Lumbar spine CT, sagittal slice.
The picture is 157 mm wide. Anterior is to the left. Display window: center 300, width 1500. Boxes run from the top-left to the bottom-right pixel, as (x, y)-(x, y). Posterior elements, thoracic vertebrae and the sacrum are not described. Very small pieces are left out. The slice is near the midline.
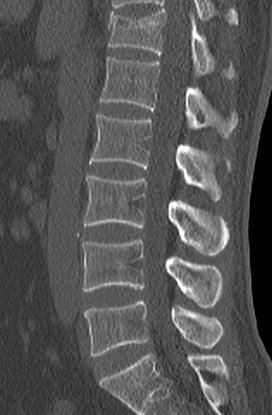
L1 vertebral body: box (101, 58)-(157, 107).
The L2 vertebral body is at box (93, 115)-(150, 165).
Position of the L3 vertebral body: box (86, 176)-(145, 225).
The L4 vertebral body is at box (84, 242)-(143, 290).
L5 vertebral body: box (87, 304)-(146, 356).
- The slice cuts through L1, L2, L3, L4 and L5.
- The cancellous bone measures about 150 HU at L1, 130 HU at L2, 140 HU at L3, 130 HU at L4 and 120 HU at L5.
- The angle between the upper endplate of L1 and the lower endplate of L5 is about 20°.